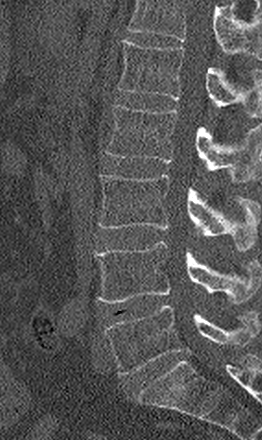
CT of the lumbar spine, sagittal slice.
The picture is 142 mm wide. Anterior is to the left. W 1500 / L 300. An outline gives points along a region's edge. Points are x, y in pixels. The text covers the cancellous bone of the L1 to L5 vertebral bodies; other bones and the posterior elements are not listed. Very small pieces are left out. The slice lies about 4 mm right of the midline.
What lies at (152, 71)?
The body of L1.
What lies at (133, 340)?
The body of L5.
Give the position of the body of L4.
Outline 158,245 166,246 166,257 155,269 166,277 165,293 139,293 113,302 103,298 105,275 98,256 122,250 140,252.
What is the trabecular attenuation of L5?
The cancellous bone of L5 measures about 70 HU.
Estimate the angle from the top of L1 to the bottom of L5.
Lordosis from the top of L1 to the bottom of L5 measures about 30°.